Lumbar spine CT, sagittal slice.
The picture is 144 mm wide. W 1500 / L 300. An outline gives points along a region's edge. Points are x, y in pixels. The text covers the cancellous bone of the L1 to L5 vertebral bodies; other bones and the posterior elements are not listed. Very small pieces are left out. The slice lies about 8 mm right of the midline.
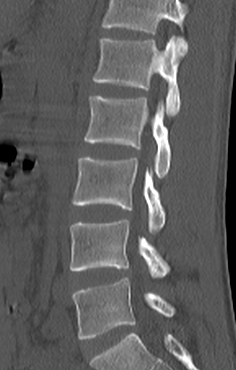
The body of L1 is at outline 103,40 121,44 153,42 150,76 146,82 149,86 144,87 135,81 96,81 103,56.
The body of L2 is at outline 91,98 105,104 145,102 138,147 86,141 93,115.
Position of the body of L3: outline 82,158 88,161 135,161 135,173 131,177 130,184 131,207 125,207 120,202 74,202 80,182.
Body of L4: outline 120,222 127,222 128,228 124,242 127,266 72,267 74,225.
Body of L5: outline 121,281 129,281 134,321 117,322 101,333 81,336 75,294 93,287 111,287.
Findings: Lumbar vertebral bodies on this slice: L1, L2, L3, L4 and L5. Trabecular attenuation: 200 HU at L1, 210 HU at L2, 200 HU at L3, 220 HU at L4 and 220 HU at L5.